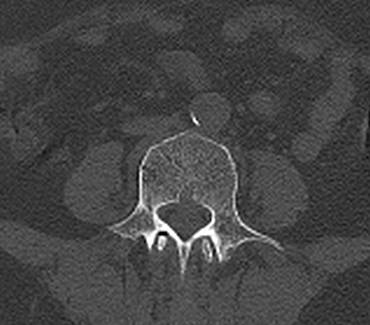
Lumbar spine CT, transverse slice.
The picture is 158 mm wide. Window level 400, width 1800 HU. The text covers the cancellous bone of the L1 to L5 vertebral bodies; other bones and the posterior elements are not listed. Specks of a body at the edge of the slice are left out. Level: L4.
The slice cuts through the L4 vertebral body. Cross-sectional area of the cancellous bone of L4: about 9.9 cm².